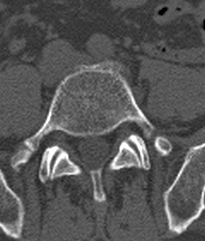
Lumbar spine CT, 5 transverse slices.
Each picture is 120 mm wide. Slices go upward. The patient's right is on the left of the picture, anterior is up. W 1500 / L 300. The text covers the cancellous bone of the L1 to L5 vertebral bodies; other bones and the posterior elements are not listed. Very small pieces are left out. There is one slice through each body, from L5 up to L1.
Image 1, axial: L5, about 100 HU.
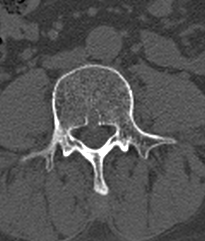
Image 2, axial: L4, about 90 HU.
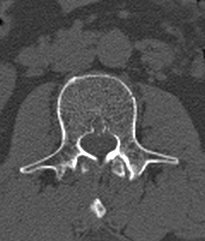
Image 3, axial: L3, about 100 HU.
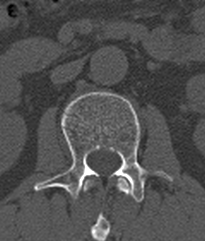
Image 4, axial: L2, about 100 HU.
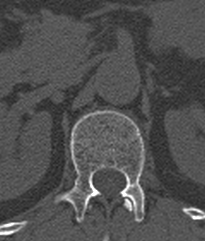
Image 5, axial: L1, about 120 HU.
Summary: Trabecular attenuation: 110 HU at L1, 100 HU at L2, 100 HU at L3, 90 HU at L4 and 100 HU at L5.